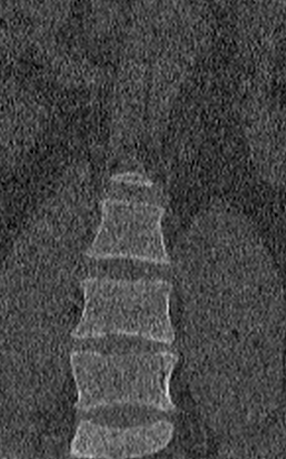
Lumbar spine CT, coronal slice.
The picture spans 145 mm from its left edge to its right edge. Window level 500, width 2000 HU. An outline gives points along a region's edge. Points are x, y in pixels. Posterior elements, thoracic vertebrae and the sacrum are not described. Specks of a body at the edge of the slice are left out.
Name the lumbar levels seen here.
L2, L3, L4 and L5.
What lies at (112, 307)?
The L4 vertebral body.
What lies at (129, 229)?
The L3 vertebral body.
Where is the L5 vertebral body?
Outline 76,352 98,356 171,354 175,360 167,375 167,396 173,408 143,401 104,401 79,409 80,387 72,369.
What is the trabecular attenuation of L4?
The cancellous bone of L4 measures about 200 HU.